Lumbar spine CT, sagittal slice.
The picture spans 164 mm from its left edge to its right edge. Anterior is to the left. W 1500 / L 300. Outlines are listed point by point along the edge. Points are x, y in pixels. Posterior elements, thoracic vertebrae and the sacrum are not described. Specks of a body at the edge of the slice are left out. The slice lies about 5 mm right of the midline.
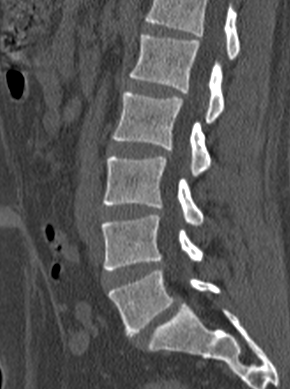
The slice cuts through L1, L2, L3, L4 and L5. Trabecular attenuation: 280 HU at L1, 270 HU at L2, 280 HU at L3, 280 HU at L4 and 300 HU at L5. The angle between the upper endplate of L1 and the lower endplate of L5 is about 40°.
Position of the L1 vertebral body: outline 143,37 196,43 187,70 186,90 132,75 143,58.
L2 vertebral body: outline 127,97 180,101 171,127 168,128 169,148 155,141 125,141 115,137 125,113.
Position of the L3 vertebral body: outline 116,159 164,161 157,178 157,206 107,202 111,162.
The L4 vertebral body is at outline 146,217 157,217 153,244 160,259 133,259 108,268 104,228 110,222 140,222.
The L5 vertebral body is at outline 155,272 160,273 159,285 169,303 132,330 111,295 115,289 140,282.